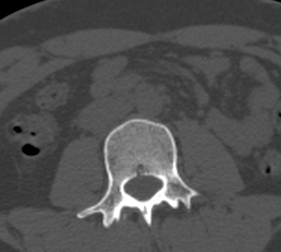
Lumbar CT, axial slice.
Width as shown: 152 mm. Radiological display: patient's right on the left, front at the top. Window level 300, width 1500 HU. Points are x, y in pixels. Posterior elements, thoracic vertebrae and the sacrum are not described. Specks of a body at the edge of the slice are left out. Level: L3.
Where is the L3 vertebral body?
(138, 147).
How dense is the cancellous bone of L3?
Trabecular attenuation at L3 is about 300 HU.